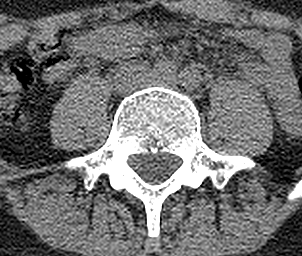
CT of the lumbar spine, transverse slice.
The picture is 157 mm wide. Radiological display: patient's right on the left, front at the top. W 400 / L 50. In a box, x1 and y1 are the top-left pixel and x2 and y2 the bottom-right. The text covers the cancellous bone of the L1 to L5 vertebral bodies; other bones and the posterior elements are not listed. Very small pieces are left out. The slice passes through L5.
The slice cuts through the L5 vertebral body. Here it is about 43 mm across and 32 mm from front to back.
The body of L5 is at box x1=115 y1=90 x2=198 y2=152.